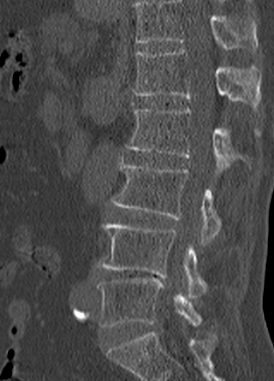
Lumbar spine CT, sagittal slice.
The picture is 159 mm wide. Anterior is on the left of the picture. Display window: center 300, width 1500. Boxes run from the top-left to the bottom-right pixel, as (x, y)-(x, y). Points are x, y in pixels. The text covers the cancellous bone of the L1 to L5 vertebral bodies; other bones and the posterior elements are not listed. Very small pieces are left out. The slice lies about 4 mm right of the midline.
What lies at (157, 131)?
The body of L2.
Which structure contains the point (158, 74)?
The body of L1.
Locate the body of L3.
Box (117, 167)-(187, 218).
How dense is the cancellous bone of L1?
Trabecular attenuation at L1 is about 60 HU.